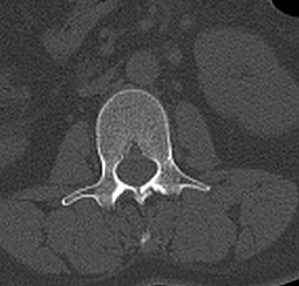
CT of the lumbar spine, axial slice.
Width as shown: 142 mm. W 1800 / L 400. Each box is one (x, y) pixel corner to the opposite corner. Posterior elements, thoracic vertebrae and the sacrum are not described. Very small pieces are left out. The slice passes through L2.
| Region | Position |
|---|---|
| body of L2 | box (99, 91) to (170, 168) |
The L2 vertebral body is shown. Here it is about 34 mm across and 37 mm from front to back. Mean attenuation inside L2: about 240 HU.